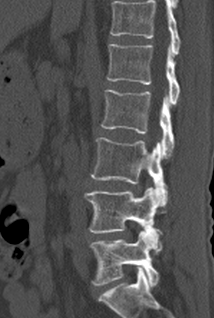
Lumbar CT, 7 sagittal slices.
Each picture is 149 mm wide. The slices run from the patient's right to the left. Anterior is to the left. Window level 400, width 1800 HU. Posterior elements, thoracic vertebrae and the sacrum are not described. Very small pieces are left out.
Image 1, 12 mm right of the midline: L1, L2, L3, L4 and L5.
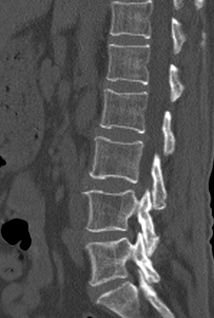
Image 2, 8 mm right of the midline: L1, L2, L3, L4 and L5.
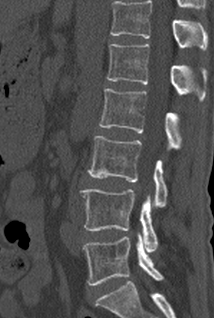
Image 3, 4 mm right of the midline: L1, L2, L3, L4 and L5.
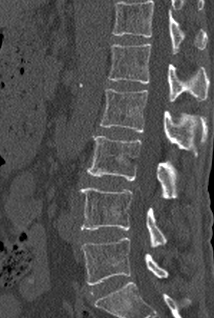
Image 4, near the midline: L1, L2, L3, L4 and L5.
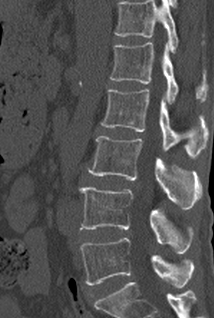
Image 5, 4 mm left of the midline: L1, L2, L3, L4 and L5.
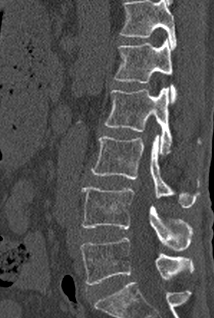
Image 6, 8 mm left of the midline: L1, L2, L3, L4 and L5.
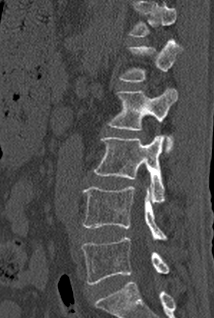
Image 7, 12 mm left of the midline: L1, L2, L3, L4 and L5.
- Trabecular attenuation: 130 HU at L1, 120 HU at L2, 120 HU at L3, 120 HU at L4 and 130 HU at L5.
- The angle between the upper endplate of L1 and the lower endplate of L5 is about 20°.
- Heights of L1 within the cortex: about 23 mm anterior, 22 mm central, 25 mm posterior.
- Heights of L2 within the cortex: about 25 mm anterior, 22 mm central, 26 mm posterior.